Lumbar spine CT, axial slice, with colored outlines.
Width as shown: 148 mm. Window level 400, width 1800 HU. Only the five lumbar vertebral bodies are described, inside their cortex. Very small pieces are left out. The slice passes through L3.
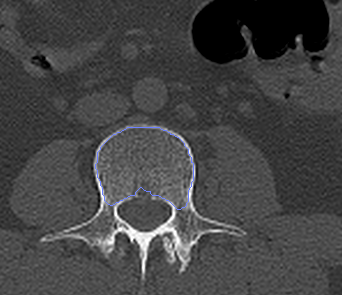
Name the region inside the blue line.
The L3 vertebral body. The cancellous bone of L3 measures about 160 HU.